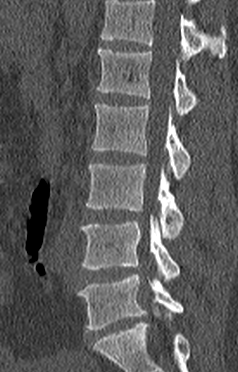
Lumbar CT, sagittal slice.
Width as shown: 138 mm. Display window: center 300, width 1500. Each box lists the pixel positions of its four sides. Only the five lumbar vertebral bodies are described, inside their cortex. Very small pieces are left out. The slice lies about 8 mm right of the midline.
- Lumbar vertebral bodies on this slice: L1, L2, L3, L4 and L5.
- The cancellous bone measures about 220 HU at L1, 240 HU at L2, 250 HU at L3, 260 HU at L4 and 240 HU at L5.
L1 body: box left=100, top=50, right=150, bottom=97.
L2 body: box left=94, top=105, right=146, bottom=154.
Position of the L3 body: box left=88, top=164, right=145, bottom=209.
The L4 body is at box left=84, top=223, right=138, bottom=268.
The L5 body is at box left=82, top=276, right=143, bottom=328.